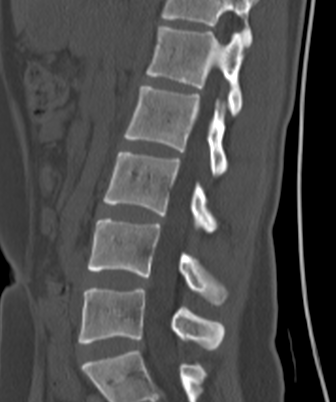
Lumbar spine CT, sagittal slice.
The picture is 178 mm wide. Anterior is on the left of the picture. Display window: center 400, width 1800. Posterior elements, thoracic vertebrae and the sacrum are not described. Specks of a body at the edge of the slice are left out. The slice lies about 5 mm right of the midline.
Findings: The slice cuts through L1, L2, L3, L4 and L5. Trabecular attenuation: 260 HU at L1, 280 HU at L2, 270 HU at L3, 270 HU at L4 and 240 HU at L5. The angle between the upper endplate of L1 and the lower endplate of L5 is about 10°.